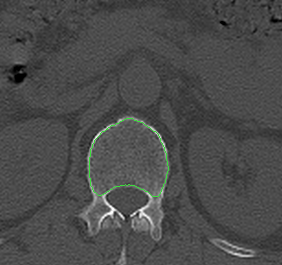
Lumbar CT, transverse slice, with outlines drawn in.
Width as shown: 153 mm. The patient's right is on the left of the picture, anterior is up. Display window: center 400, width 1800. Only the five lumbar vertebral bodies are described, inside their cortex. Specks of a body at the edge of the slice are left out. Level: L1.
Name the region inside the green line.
The cancellous bone of the L1 vertebral body. The cancellous bone of L1 measures about 110 HU.